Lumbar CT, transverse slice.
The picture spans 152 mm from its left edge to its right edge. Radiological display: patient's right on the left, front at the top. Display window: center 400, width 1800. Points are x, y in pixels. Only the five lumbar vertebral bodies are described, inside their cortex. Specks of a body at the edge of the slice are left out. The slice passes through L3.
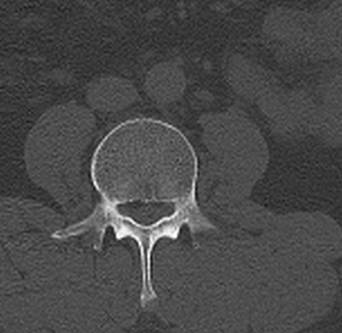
Findings: The slice cuts through the L3 vertebral body. The cancellous bone of L3 covers about 13.2 cm² here. Mean attenuation inside L3: about 140 HU.
L3 body: (148, 160).